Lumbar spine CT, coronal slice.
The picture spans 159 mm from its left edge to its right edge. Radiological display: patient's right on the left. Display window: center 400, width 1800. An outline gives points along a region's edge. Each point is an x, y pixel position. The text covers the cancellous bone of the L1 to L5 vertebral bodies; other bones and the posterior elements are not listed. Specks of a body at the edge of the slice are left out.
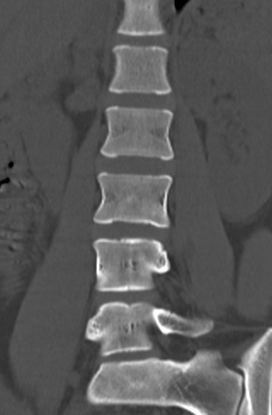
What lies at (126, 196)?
The body of L3.
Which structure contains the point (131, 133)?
The body of L2.
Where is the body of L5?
Outline 110,305 129,309 126,311 129,313 127,320 133,326 133,333 146,344 145,347 105,351 109,338 96,328 94,320 102,316 100,315 104,307.
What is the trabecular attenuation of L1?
Trabecular attenuation at L1 is about 290 HU.